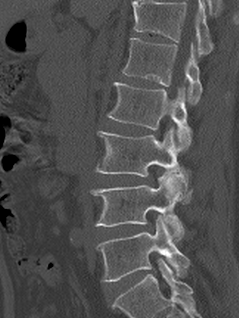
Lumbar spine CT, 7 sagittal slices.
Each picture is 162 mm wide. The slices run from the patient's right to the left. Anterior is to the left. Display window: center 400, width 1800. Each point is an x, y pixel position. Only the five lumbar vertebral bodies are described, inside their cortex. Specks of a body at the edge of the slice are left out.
Image 1, 12 mm right of the midline: L1 vertebral body at (146, 59); L2 vertebral body at (144, 107); L3 vertebral body at (126, 154); L4 vertebral body at (128, 205); L5 vertebral body at (122, 256).
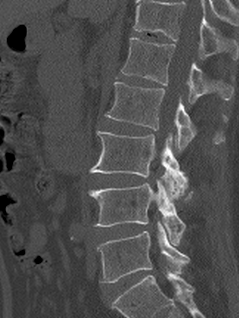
Image 2, 8 mm right of the midline: L1 vertebral body at (146, 58); L2 vertebral body at (135, 105); L3 vertebral body at (121, 154); L4 vertebral body at (118, 205); L5 vertebral body at (120, 257).
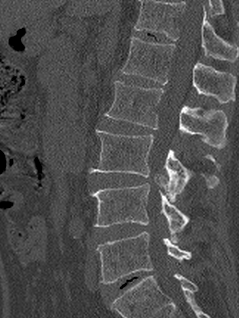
Image 3, 4 mm right of the midline: L1 vertebral body at (150, 60); L2 vertebral body at (133, 104); L3 vertebral body at (119, 153); L4 vertebral body at (116, 206); L5 vertebral body at (119, 258).
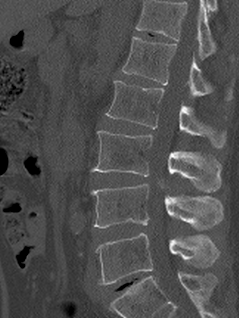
Image 4, near the midline: L1 vertebral body at (149, 59); L2 vertebral body at (135, 104); L3 vertebral body at (119, 153); L4 vertebral body at (114, 206); L5 vertebral body at (127, 256).
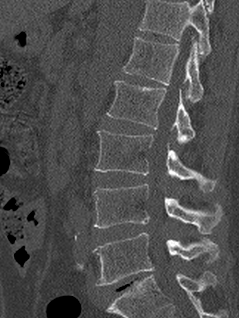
Image 5, 4 mm left of the midline: L1 vertebral body at (150, 59); L2 vertebral body at (133, 103); L3 vertebral body at (119, 152); L4 vertebral body at (113, 206); L5 vertebral body at (123, 257).
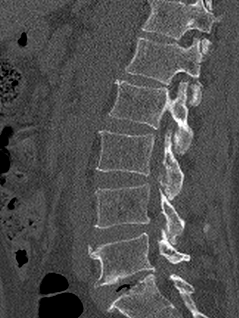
Image 6, 8 mm left of the midline: L1 vertebral body at (154, 60); L2 vertebral body at (139, 104); L3 vertebral body at (119, 152); L4 vertebral body at (114, 206); L5 vertebral body at (132, 254).
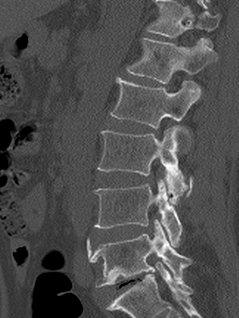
Image 7, 12 mm left of the midline: L1 vertebral body at (161, 56); L2 vertebral body at (141, 104); L3 vertebral body at (122, 151); L4 vertebral body at (117, 206); L5 vertebral body at (130, 254).
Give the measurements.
The cancellous bone measures about 110 HU at L1, 100 HU at L2, 90 HU at L3, 100 HU at L4 and 100 HU at L5. The angle between the upper endplate of L1 and the lower endplate of L5 is about 25°. Heights of L4 within the cortex: about 25 mm anterior, 22 mm central, 24 mm posterior. Inside its endplates, L1 is about 24 mm high at the front, 23 mm centrally and 26 mm at the back.